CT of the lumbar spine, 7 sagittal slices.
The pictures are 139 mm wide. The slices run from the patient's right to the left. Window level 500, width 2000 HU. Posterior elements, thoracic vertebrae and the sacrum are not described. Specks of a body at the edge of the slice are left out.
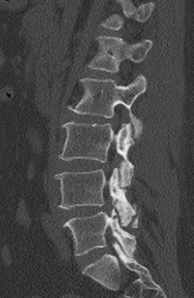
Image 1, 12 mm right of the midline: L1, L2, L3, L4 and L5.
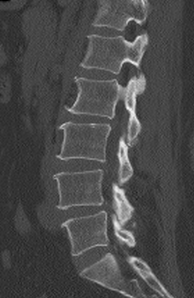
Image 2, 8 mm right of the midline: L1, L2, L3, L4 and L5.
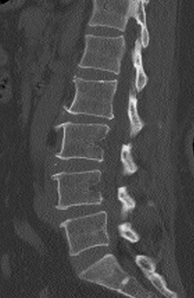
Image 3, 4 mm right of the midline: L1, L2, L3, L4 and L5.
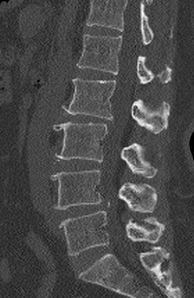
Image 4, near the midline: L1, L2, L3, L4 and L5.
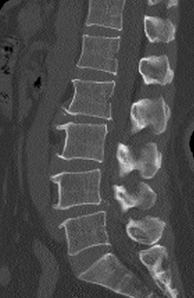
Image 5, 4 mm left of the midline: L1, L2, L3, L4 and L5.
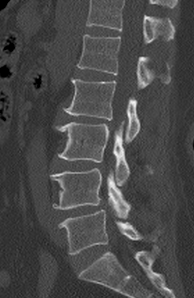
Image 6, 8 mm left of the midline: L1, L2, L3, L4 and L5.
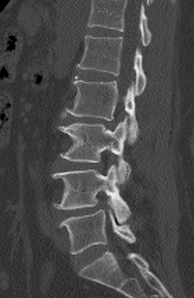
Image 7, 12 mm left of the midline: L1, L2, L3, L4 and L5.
- The cancellous bone measures about 150 HU at L1, 140 HU at L2, 140 HU at L3, 130 HU at L4 and 150 HU at L5.
- The angle between the upper endplate of L1 and the lower endplate of L5 is about 25°.
- Heights of L2 within the cortex: about 24 mm anterior, 23 mm central, 26 mm posterior.
- Inside its endplates, L3 is about 25 mm high at the front, 23 mm centrally and 25 mm at the back.